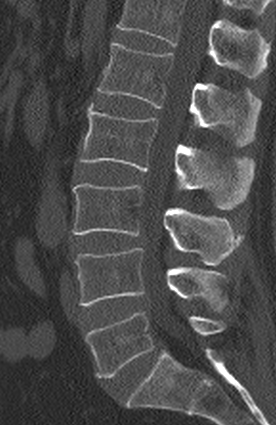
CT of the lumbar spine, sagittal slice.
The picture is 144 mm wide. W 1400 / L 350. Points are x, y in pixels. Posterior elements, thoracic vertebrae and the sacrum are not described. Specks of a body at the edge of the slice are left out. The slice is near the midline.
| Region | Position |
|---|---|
| L1 body | (139, 74) |
| L2 body | (123, 140) |
| L3 body | (97, 208) |
| L4 body | (101, 276) |
| L5 body | (114, 345) |
Lumbar vertebral bodies on this slice: L1, L2, L3, L4 and L5. The cancellous bone measures about 100 HU at L1, 100 HU at L2, 80 HU at L3, 90 HU at L4 and 100 HU at L5.